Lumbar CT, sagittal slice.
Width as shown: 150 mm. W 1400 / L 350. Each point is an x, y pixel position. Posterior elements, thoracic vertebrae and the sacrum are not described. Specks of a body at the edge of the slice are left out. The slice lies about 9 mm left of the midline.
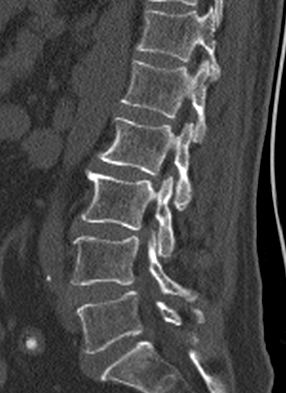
Findings: The slice cuts through L1, L2, L3, L4 and L5. Trabecular attenuation: 100 HU at L1, 120 HU at L2, 110 HU at L3, 90 HU at L4 and 90 HU at L5.
Position of the L1 body: (158, 88).
The L2 body is at (142, 146).
The L3 body is at (116, 201).
L4 body: (98, 259).
L5 body: (103, 322).